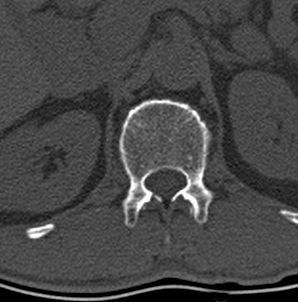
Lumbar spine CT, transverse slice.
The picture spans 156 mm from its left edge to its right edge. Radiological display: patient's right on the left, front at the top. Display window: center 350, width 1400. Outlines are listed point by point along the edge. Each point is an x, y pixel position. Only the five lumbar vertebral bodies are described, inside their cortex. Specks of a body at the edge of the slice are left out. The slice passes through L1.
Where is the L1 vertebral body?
Outline (146, 103) (188, 108) (202, 124) (208, 140) (198, 178) (171, 167) (151, 170) (139, 181) (129, 173) (122, 133) (131, 116).
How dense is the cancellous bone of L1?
The cancellous bone of L1 measures about 130 HU.